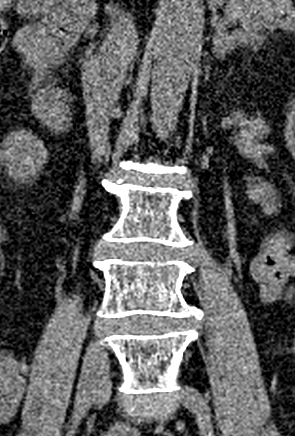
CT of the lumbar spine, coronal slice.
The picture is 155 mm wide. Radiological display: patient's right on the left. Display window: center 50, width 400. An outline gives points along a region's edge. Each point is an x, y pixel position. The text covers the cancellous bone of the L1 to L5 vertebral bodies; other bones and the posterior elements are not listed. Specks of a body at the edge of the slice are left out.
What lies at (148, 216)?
The L3 body.
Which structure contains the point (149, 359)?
The L5 body.
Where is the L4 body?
Outline (108, 262) (186, 266) (178, 294) (182, 304) (195, 315) (138, 310) (104, 317) (100, 313) (110, 285).
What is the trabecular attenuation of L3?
The cancellous bone of L3 measures about 90 HU.